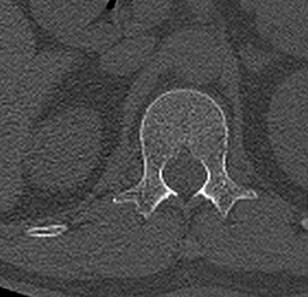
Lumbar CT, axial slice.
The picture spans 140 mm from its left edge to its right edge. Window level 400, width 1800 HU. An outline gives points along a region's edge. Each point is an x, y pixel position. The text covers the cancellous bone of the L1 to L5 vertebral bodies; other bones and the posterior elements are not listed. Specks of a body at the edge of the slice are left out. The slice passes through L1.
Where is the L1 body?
Outline 176,91 205,96 219,108 225,127 221,170 210,170 189,149 178,149 158,171 146,167 142,129 148,110.
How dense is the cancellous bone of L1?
The cancellous bone of L1 measures about 140 HU.